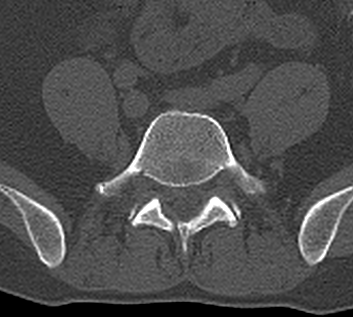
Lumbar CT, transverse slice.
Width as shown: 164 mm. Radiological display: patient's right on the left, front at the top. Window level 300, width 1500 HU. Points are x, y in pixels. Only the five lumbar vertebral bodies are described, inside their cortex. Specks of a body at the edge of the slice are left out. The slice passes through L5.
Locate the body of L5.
(180, 148).
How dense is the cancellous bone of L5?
The cancellous bone of L5 measures about 190 HU.